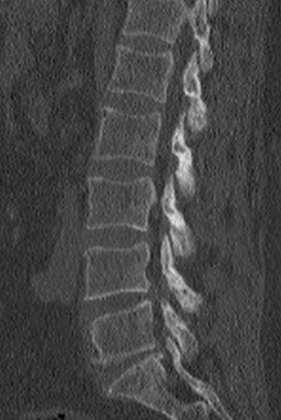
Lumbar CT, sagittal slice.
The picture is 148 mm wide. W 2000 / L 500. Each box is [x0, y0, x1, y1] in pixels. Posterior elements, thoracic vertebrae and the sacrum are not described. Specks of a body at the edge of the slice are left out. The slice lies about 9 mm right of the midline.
The slice shows the L1, L2, L3, L4 and L5 vertebral bodies. The cancellous bone measures about 100 HU at L1, 110 HU at L2, 100 HU at L3, 100 HU at L4 and 100 HU at L5.
L1 body: box [109, 47, 170, 100].
The L2 body is at box [96, 108, 159, 165].
L3 body: box [89, 178, 151, 227].
The L4 body is at box [87, 245, 148, 299].
L5 body: box [92, 303, 154, 362].